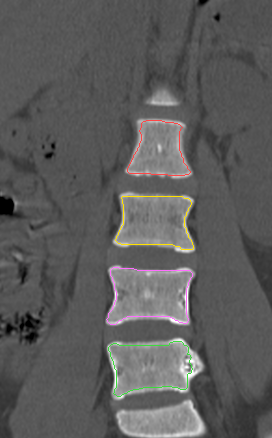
CT of the lumbar spine, coronal slice, with regions outlined in color.
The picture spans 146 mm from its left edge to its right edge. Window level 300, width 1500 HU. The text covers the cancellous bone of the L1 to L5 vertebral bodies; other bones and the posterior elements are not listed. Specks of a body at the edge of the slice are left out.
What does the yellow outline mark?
The cancellous bone of the L3 vertebral body.
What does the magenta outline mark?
The cancellous bone of the L4 vertebral body. The cancellous bone of L4 measures about 330 HU.
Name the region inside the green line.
The L5 vertebral body.
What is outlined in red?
The cancellous bone of the L2 vertebral body. The cancellous bone of L2 measures about 310 HU.